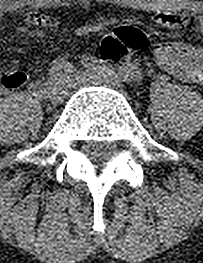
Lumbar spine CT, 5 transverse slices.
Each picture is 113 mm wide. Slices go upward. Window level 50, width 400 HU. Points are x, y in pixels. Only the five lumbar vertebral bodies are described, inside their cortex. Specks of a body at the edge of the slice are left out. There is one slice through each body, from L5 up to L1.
Image 1, axial: L5 vertebral body at (96, 113).
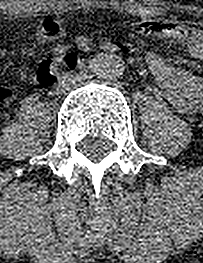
Image 2, axial: L4 vertebral body at (95, 108).
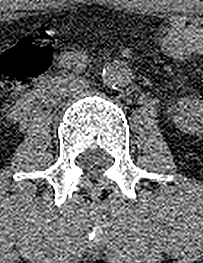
Image 3, axial: L3 vertebral body at (95, 119).
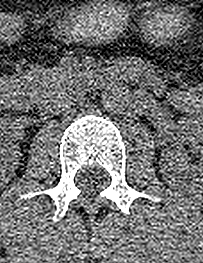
Image 4, axial: L2 vertebral body at (89, 139).
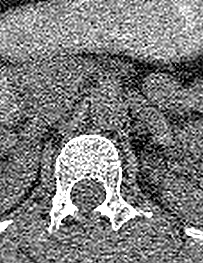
Image 5, axial: L1 vertebral body at (93, 156).
The cancellous bone measures about 170 HU at L1, 190 HU at L2, 180 HU at L3, 180 HU at L4 and 190 HU at L5.